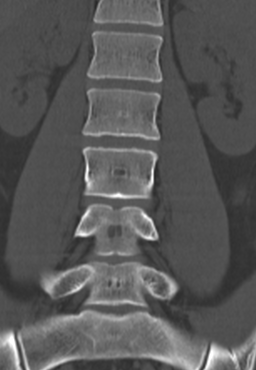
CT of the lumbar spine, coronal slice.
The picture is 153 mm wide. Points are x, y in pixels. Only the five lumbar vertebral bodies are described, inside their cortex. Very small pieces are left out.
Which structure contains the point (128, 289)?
The L5 vertebral body.
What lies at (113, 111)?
The L2 vertebral body.
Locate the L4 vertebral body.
(97, 215); (135, 218).